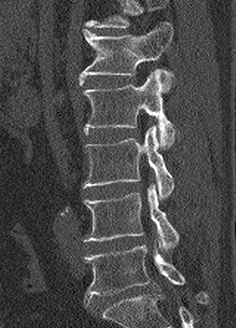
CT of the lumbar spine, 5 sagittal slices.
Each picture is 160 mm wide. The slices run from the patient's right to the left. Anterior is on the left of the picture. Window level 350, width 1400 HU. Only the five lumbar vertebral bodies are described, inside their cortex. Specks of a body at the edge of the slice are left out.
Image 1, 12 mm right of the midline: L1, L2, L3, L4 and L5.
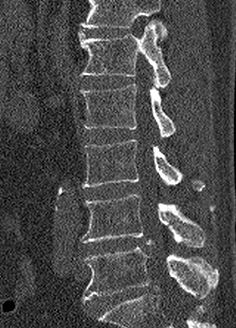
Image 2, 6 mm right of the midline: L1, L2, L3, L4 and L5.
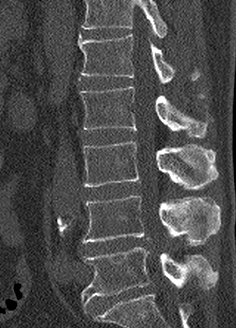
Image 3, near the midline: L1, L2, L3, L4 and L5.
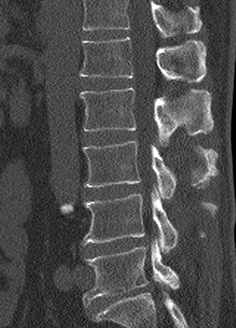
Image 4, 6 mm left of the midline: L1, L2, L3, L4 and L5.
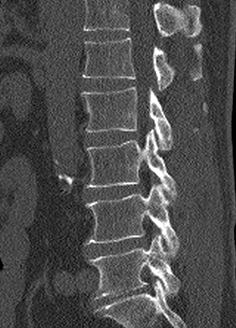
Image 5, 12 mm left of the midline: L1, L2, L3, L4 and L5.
The cancellous bone measures about 100 HU at L1, 100 HU at L2, 90 HU at L3, 90 HU at L4 and 100 HU at L5. Lordosis from the top of L1 to the bottom of L5 measures about 10°. Inside its endplates, L4 is about 26 mm high at the front, 24 mm centrally and 27 mm at the back. Heights of L1 within the cortex: about 24 mm anterior, 24 mm central, 25 mm posterior.